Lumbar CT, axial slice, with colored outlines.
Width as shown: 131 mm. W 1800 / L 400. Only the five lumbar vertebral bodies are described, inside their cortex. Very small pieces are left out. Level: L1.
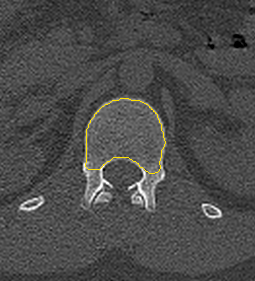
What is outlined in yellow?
The L1 body.